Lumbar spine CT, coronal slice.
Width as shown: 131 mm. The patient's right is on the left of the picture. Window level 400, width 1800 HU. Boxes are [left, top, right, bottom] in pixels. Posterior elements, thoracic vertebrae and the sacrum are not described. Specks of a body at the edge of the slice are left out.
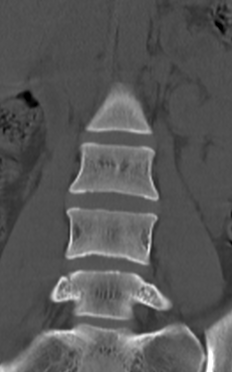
The slice cuts through L2, L3, L4 and L5. Trabecular attenuation: 310 HU at L2, 230 HU at L3, 260 HU at L4 and 210 HU at L5.
{"body of L2": "box [92, 96, 148, 134]", "body of L3": "box [72, 143, 157, 199]", "body of L4": "box [69, 210, 155, 263]", "body of L5": "box [58, 272, 154, 316]"}